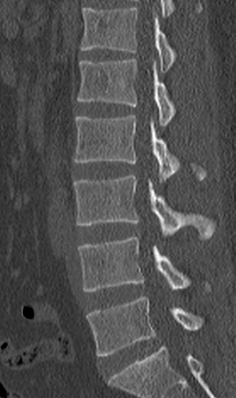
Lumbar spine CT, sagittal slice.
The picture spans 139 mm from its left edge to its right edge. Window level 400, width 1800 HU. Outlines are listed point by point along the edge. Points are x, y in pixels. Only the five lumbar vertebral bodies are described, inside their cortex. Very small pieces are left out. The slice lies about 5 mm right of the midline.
- Lumbar vertebral bodies on this slice: L1, L2, L3, L4 and L5.
- The cancellous bone measures about 190 HU at L1, 210 HU at L2, 190 HU at L3, 200 HU at L4 and 190 HU at L5.
The L1 body is at outline 127,61 135,63 131,84 135,96 134,105 126,102 79,101 84,84 82,64 126,64.
L2 body: outline 78,118 88,120 127,120 134,118 135,128 132,136 132,146 135,161 130,162 126,159 76,161 79,143.
Position of the L3 body: outline 132,176 136,182 133,203 137,222 98,220 78,224 76,183 117,183.
L4 body: outline 130,240 137,241 137,265 142,280 124,280 118,285 103,285 85,290 84,264 80,249 93,244 122,244.
Position of the L5 body: outline 141,298 147,300 147,318 153,335 99,355 89,315 134,305.